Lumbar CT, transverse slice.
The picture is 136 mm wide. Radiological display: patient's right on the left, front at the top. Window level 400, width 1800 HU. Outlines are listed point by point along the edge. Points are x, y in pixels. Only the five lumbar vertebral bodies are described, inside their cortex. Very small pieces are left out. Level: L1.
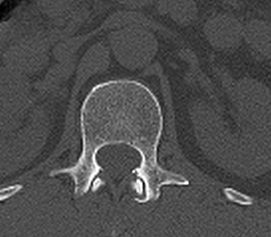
The L1 vertebral body is shown. The cancellous bone of L1 covers about 10.9 cm² here. Mean attenuation inside L1: about 160 HU.
{"L1 body": "outline (111, 82) (134, 82) (153, 96) (162, 128) (152, 156) (127, 142) (109, 142) (94, 152) (86, 149) (84, 103) (97, 87)"}